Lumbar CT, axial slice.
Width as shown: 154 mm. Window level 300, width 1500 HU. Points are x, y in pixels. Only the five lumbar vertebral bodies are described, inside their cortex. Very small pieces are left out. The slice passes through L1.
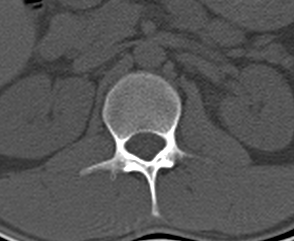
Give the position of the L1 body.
(142, 103).
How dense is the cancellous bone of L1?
Mean attenuation inside L1: about 220 HU.